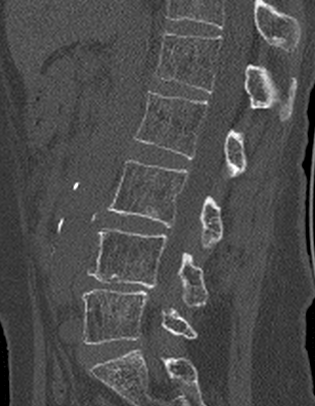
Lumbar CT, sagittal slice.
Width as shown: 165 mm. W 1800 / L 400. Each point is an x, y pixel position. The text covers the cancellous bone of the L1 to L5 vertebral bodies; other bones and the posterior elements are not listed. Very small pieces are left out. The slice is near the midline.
The slice shows the L1, L2, L3, L4 and L5 vertebral bodies. Trabecular attenuation: 80 HU at L1, 70 HU at L2, 80 HU at L3, 60 HU at L4 and 100 HU at L5. Lordosis from the top of L1 to the bottom of L5 measures about 10°. Heights of L4 within the cortex: about 26 mm anterior, 24 mm central, 26 mm posterior.
The L1 vertebral body is at (187, 60).
The L2 vertebral body is at (169, 123).
Position of the L3 vertebral body: (145, 189).
L4 vertebral body: (128, 257).
L5 vertebral body: (109, 316).